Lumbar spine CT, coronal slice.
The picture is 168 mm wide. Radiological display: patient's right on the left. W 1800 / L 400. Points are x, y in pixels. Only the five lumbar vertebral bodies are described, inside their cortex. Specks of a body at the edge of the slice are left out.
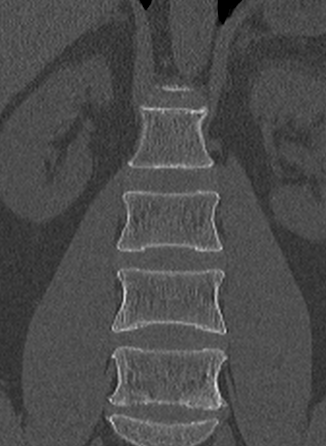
L2 vertebral body: (172, 137).
L3 vertebral body: (154, 220).
Position of the L4 vertebral body: (151, 297).
The L5 vertebral body is at (182, 376).
The slice cuts through L2, L3, L4 and L5. The cancellous bone measures about 100 HU at L2, 90 HU at L3, 100 HU at L4 and 100 HU at L5.